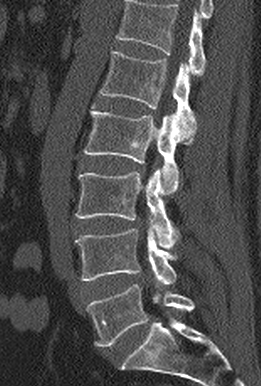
CT of the lumbar spine, sagittal slice.
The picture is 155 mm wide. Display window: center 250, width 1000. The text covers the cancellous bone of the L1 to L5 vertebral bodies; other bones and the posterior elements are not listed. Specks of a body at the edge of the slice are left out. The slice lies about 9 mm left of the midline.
The slice cuts through L1, L2, L3, L4 and L5.